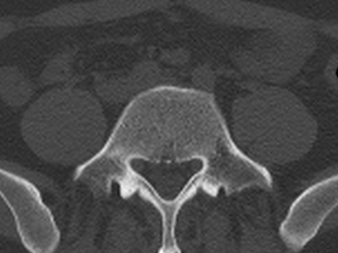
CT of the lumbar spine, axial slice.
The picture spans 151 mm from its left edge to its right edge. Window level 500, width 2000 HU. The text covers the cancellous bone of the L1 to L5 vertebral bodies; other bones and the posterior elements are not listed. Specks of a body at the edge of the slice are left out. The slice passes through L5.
- The slice cuts through the L5 vertebral body.
- Cross-sectional area of the cancellous bone of L5: about 12.7 cm².
- The cancellous bone of L5 measures about 240 HU.